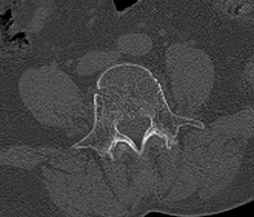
CT of the lumbar spine, three planes.
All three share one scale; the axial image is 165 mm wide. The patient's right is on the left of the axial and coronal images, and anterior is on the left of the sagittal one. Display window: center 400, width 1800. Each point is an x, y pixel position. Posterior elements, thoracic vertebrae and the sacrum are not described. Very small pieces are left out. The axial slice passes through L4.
Image 1, axial: L4 body at (124, 90).
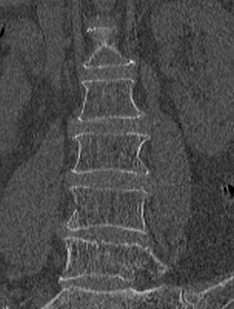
Image 2, coronal: L1 body at (105, 57); L2 body at (106, 99); L3 body at (107, 151); L4 body at (118, 207); L5 body at (87, 259).
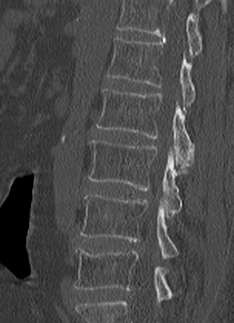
Image 3, sagittal: L1 body at (134, 61); L2 body at (127, 111); L3 body at (112, 162); L4 body at (106, 217); L5 body at (107, 270).
Trabecular attenuation: 60 HU at L1, 50 HU at L2, 40 HU at L3, 50 HU at L4 and 50 HU at L5. The angle from the top of L1 to the bottom of L5 measures less than 10°. Inside its endplates, L2 is about 25 mm high at the front, 23 mm centrally and 27 mm at the back. Inside its endplates, L5 is about 24 mm high at the front, 20 mm centrally and 22 mm at the back.